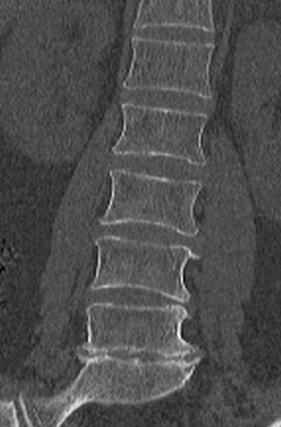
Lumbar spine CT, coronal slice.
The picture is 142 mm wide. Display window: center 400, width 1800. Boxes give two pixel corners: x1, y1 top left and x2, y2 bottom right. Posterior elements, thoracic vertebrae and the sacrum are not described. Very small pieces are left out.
The slice shows the L1, L2, L3, L4 and L5 vertebral bodies. The cancellous bone measures about 100 HU at L1, 90 HU at L2, 100 HU at L3, 100 HU at L4 and 130 HU at L5.
The L1 body is at box x1=126 y1=39 x2=211 y2=97.
Position of the L2 body: box x1=116 y1=104 x2=205 y2=165.
Position of the L3 body: box x1=103 y1=171 x2=199 y2=235.
The L4 body is at box x1=93 y1=238 x2=189 y2=299.
Position of the L5 body: box x1=88 y1=305 x2=191 y2=355.